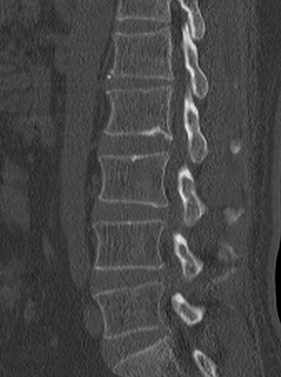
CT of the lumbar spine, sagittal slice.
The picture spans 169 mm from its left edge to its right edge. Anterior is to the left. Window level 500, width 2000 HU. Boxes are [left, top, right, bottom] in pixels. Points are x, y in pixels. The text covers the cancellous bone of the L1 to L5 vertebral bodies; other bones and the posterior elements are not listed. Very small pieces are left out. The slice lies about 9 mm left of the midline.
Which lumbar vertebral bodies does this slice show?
L1, L2, L3, L4 and L5.
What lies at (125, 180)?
The body of L3.
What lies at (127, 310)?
The body of L5.
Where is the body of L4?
Box [95, 221, 161, 270].
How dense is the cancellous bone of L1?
The cancellous bone of L1 measures about 100 HU.